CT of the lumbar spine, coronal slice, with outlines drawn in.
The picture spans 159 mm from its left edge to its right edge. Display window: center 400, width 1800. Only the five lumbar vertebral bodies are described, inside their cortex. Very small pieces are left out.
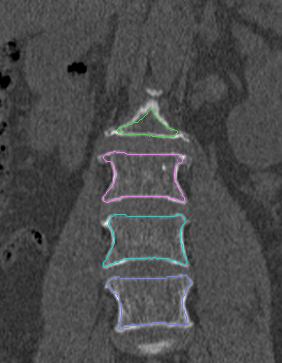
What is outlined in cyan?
The body of L4. Trabecular attenuation at L4 is about 130 HU.
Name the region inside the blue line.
The body of L5. Trabecular attenuation at L5 is about 120 HU.
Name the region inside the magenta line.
The cancellous bone of the body of L3.
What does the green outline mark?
The body of L2.